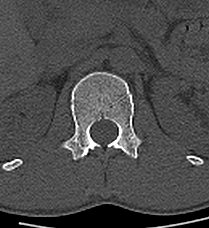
CT of the lumbar spine, three planes.
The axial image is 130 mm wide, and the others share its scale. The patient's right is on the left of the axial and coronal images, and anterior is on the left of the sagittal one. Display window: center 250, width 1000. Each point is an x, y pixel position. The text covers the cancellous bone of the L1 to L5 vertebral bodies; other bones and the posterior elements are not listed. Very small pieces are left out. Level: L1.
Image 1, axial: L1 vertebral body at (99, 95).
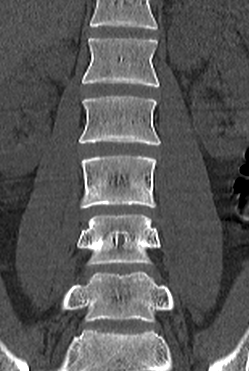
Image 2, coronal: L1 vertebral body at (111, 60); L2 vertebral body at (107, 120); L3 vertebral body at (115, 180); L4 vertebral body at (110, 249); L5 vertebral body at (130, 296).
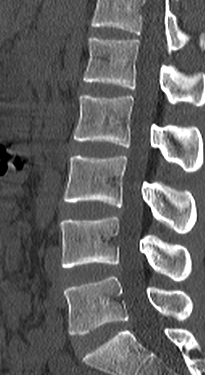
Image 3, sagittal: L1 vertebral body at (110, 61); L2 vertebral body at (100, 121); L3 vertebral body at (92, 179); L4 vertebral body at (84, 241); L5 vertebral body at (91, 304).
- Trabecular attenuation: 200 HU at L1, 200 HU at L2, 200 HU at L3, 210 HU at L4 and 220 HU at L5.
- The angle between the upper endplate of L1 and the lower endplate of L5 is about 25°.
- Inside its endplates, L4 is about 27 mm high at the front, 26 mm centrally and 27 mm at the back.
- Heights of L2 within the cortex: about 27 mm anterior, 23 mm central, 28 mm posterior.